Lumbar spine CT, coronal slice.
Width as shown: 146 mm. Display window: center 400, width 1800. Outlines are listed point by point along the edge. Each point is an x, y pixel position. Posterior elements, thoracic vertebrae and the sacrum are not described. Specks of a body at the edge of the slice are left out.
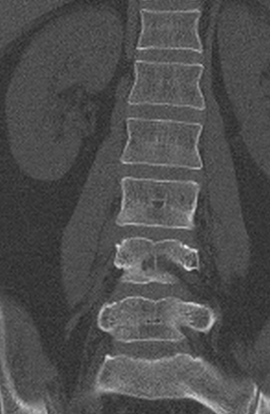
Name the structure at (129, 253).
The L4 body.
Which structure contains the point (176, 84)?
The L1 body.
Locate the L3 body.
Outline 126,178 192,182 196,191 189,218 190,226 163,227 119,222 124,210 123,181, with a gap at outline 153,199 165,199 166,207 163,209 153,208 151,206.
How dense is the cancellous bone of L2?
Mean attenuation inside L2: about 150 HU.